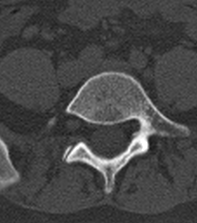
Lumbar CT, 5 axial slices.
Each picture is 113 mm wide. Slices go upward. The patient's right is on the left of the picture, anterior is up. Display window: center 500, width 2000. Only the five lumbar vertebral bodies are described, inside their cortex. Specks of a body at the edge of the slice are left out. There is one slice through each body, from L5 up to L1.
Image 1, axial: L5, about 260 HU.
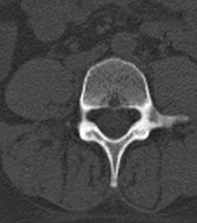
Image 2, axial: L4, about 230 HU.
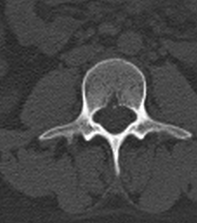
Image 3, axial: L3, about 240 HU.
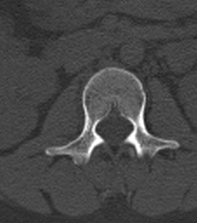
Image 4, axial: L2, about 230 HU.
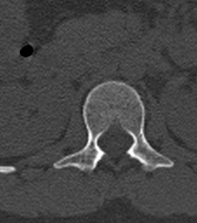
Image 5, axial: L1, about 220 HU.
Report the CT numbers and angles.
- Trabecular attenuation: 250 HU at L1, 260 HU at L2, 240 HU at L3, 240 HU at L4 and 250 HU at L5.